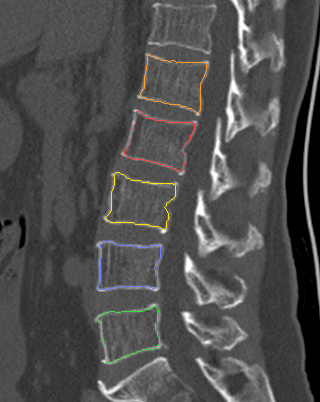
Lumbar spine CT, sagittal slice, with outlines drawn in.
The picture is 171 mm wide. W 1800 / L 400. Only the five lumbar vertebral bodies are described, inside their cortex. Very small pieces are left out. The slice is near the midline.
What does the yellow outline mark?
The L3 vertebral body. Mean attenuation inside L3: about 120 HU.
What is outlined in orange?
The cancellous bone of the L1 vertebral body.
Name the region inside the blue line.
The cancellous bone of the L4 vertebral body. Mean attenuation inside L4: about 100 HU.
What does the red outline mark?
The L2 vertebral body.
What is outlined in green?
The L5 vertebral body.